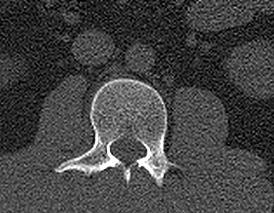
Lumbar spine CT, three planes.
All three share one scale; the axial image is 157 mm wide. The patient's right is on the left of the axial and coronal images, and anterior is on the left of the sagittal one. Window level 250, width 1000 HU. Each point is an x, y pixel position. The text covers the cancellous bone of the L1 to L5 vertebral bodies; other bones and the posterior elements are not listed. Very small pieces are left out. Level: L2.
Image 1, axial: body of L2 at (123, 107).
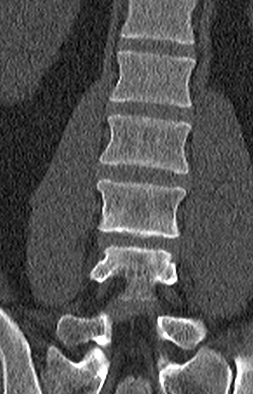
Image 2, coronal: body of L1 at (144, 77); body of L2 at (144, 140); body of L3 at (127, 205); body of L4 at (155, 262).
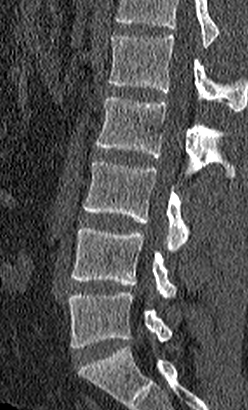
Image 3, sagittal: body of L1 at (138, 62); body of L2 at (128, 123); body of L3 at (114, 188); body of L4 at (101, 257); body of L5 at (94, 317).
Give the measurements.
The cancellous bone measures about 170 HU at L1, 170 HU at L2, 170 HU at L3, 180 HU at L4 and 190 HU at L5. Lordosis from the top of L1 to the bottom of L5 measures about 10°. Heights of L1 within the cortex: about 28 mm anterior, 26 mm central, 29 mm posterior. Inside its endplates, L2 is about 27 mm high at the front, 25 mm centrally and 29 mm at the back.